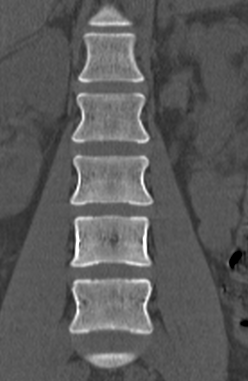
Lumbar CT, coronal slice.
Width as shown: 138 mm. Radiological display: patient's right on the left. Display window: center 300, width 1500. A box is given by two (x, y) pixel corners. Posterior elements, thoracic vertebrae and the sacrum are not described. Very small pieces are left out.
Lumbar vertebral bodies on this slice: L1, L2, L3, L4 and L5. Trabecular attenuation: 250 HU at L1, 240 HU at L2, 300 HU at L3, 340 HU at L4 and 280 HU at L5.
{"L1 vertebral body": "box (82, 34)-(140, 81)", "L2 vertebral body": "box (74, 95)-(147, 142)", "L3 vertebral body": "box (73, 156)-(150, 204)", "L4 vertebral body": "box (73, 217)-(148, 265)", "L5 vertebral body": "box (74, 281)-(150, 331)"}